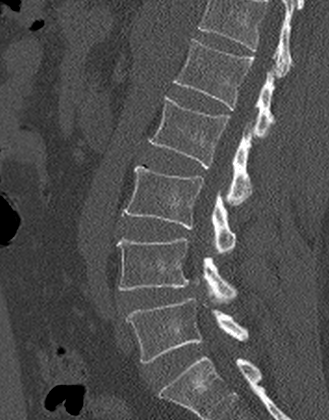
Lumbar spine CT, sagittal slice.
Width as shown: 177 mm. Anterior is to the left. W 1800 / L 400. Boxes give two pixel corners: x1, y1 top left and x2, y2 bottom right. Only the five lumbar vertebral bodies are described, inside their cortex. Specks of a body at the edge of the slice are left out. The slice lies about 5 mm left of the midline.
Findings: Lumbar vertebral bodies on this slice: L1, L2, L3, L4 and L5. Trabecular attenuation: 140 HU at L1, 140 HU at L2, 150 HU at L3, 140 HU at L4 and 160 HU at L5. Lordosis from the top of L1 to the bottom of L5 measures about 35°. Heights of L3 within the cortex: about 26 mm anterior, 22 mm central, 25 mm posterior.
The L1 vertebral body is at box x1=176 y1=41 x2=251 y2=105.
L2 vertebral body: box x1=152 y1=100 x2=226 y2=166.
Position of the L3 vertebral body: box x1=128 y1=168 x2=201 y2=226.
The L4 vertebral body is at box x1=120 y1=241 x2=185 y2=289.
Position of the L5 vertebral body: box x1=129 y1=300 x2=199 y2=361.